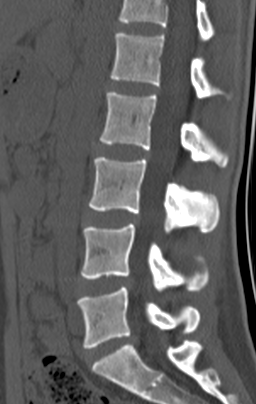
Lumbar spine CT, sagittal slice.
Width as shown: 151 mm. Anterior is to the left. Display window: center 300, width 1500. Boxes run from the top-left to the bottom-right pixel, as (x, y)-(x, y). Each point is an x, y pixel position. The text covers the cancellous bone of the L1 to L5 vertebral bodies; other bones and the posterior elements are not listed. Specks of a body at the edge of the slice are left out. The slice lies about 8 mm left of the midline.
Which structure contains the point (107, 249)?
The L4 vertebral body.
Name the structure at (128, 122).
The L2 vertebral body.
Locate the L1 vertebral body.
Box (113, 35)-(162, 82).
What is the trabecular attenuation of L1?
Mean attenuation inside L1: about 280 HU.